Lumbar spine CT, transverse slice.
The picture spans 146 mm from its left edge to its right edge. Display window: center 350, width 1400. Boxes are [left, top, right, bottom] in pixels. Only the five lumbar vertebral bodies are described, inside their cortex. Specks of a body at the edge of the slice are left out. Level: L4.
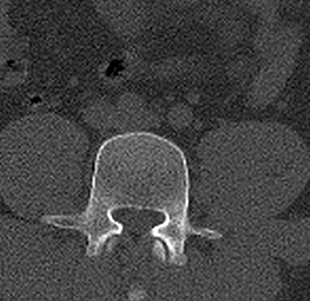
The body of L4 is at box [91, 134, 187, 217].
- The slice cuts through the L4 vertebral body.
- Here it is about 45 mm across and 39 mm from front to back.
- Trabecular attenuation at L4 is about 160 HU.